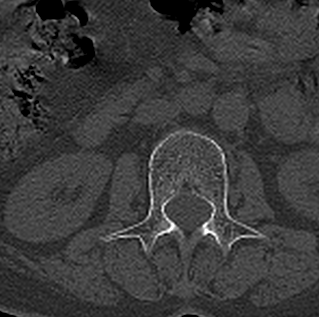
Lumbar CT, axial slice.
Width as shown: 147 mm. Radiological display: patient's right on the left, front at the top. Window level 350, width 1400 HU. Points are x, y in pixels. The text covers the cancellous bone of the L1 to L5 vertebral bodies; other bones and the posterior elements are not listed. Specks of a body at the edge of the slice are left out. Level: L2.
The slice cuts through the L2 vertebral body. Cross-sectional area of the cancellous bone of L2: about 8.4 cm². Mean attenuation inside L2: about 60 HU.
Position of the body of L2: (183, 157).